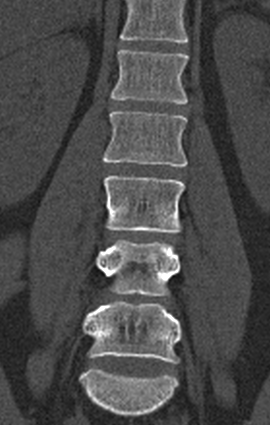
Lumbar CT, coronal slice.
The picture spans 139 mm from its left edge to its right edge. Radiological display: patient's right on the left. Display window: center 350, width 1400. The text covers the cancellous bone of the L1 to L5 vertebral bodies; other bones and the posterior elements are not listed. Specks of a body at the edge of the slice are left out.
Findings: The slice cuts through L1, L2, L3, L4 and L5. Trabecular attenuation: 190 HU at L1, 190 HU at L2, 200 HU at L3 and 200 HU at L5.